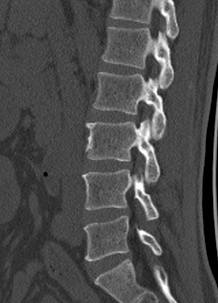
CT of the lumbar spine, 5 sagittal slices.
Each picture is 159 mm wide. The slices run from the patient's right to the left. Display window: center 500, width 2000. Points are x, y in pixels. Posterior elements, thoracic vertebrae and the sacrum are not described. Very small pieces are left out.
Image 1, 12 mm right of the midline: body of L1 at (126, 46); body of L2 at (116, 92); body of L3 at (108, 140); body of L4 at (104, 189); body of L5 at (103, 238).
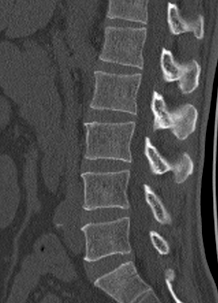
Image 2, 6 mm right of the midline: body of L1 at (123, 45); body of L2 at (113, 92); body of L3 at (105, 140); body of L4 at (102, 189); body of L5 at (101, 238).
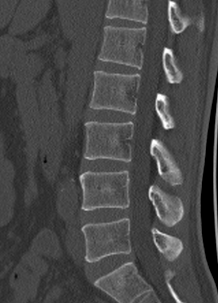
Image 3, near the midline: body of L1 at (120, 45); body of L2 at (110, 90); body of L3 at (103, 138); body of L4 at (101, 189); body of L5 at (102, 239).
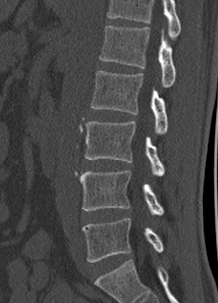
Image 4, 6 mm left of the midline: body of L1 at (126, 45); body of L2 at (113, 91); body of L3 at (105, 140); body of L4 at (101, 189); body of L5 at (103, 239).
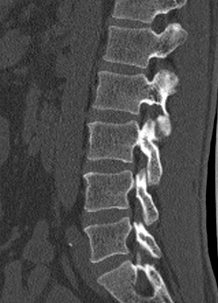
Image 5, 12 mm left of the midline: body of L1 at (128, 46); body of L2 at (116, 92); body of L3 at (107, 140); body of L4 at (104, 191); body of L5 at (106, 239).
The cancellous bone measures about 170 HU at L1, 170 HU at L2, 160 HU at L3, 170 HU at L4 and 170 HU at L5. Lordosis from the top of L1 to the bottom of L5 measures about 15°. Inside its endplates, L4 is about 26 mm high at the front, 24 mm centrally and 26 mm at the back. Heights of L3 within the cortex: about 26 mm anterior, 24 mm central, 27 mm posterior.